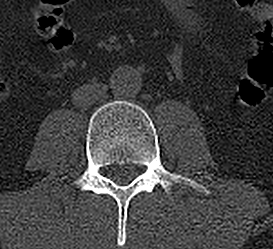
CT of the lumbar spine, three planes.
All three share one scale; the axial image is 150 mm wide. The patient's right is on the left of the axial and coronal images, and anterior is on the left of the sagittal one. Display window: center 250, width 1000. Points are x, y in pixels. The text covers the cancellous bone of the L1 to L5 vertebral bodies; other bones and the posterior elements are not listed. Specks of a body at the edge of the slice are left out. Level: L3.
Image 1, axial: L3 vertebral body at (119, 132).
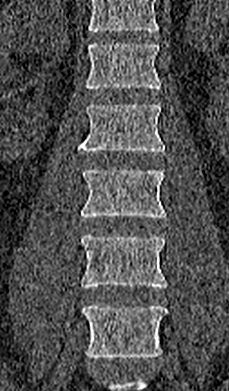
Image 2, coronal: L1 vertebral body at (113, 66); L2 vertebral body at (112, 127); L3 vertebral body at (109, 193); L4 vertebral body at (109, 260); L5 vertebral body at (115, 331).
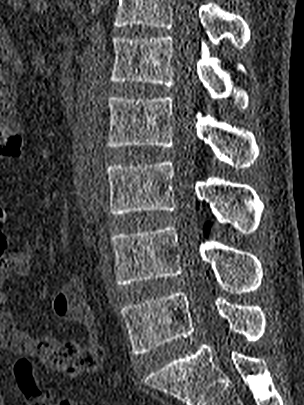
Image 3, sagittal: L1 vertebral body at (136, 60); L2 vertebral body at (132, 121); L3 vertebral body at (131, 187); L4 vertebral body at (139, 255); L5 vertebral body at (149, 324).
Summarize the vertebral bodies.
The cancellous bone measures about 210 HU at L1, 200 HU at L2, 200 HU at L3, 200 HU at L4 and 190 HU at L5. The angle between the upper endplate of L1 and the lower endplate of L5 is about 20°. Inside its endplates, L4 is about 26 mm high at the front, 23 mm centrally and 24 mm at the back. Heights of L1 within the cortex: about 22 mm anterior, 22 mm central, 24 mm posterior.